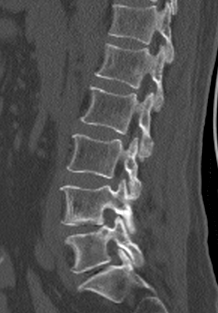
Lumbar CT, 5 sagittal slices.
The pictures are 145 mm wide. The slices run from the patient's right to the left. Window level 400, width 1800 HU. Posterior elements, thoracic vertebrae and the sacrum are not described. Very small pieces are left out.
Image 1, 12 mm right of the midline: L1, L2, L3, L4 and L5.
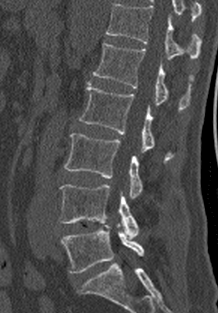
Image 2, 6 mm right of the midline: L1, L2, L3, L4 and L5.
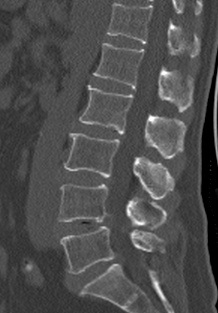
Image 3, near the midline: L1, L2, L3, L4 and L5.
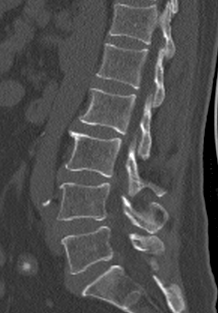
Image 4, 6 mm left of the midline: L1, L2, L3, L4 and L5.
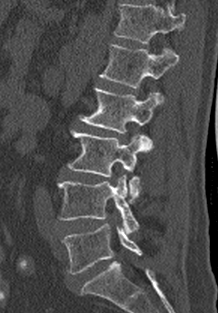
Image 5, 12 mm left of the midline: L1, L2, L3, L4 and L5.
Summary: Trabecular attenuation: 100 HU at L1, 100 HU at L2, 80 HU at L3, 100 HU at L4 and 100 HU at L5. Lordosis from the top of L1 to the bottom of L5 measures about 35°. Inside its endplates, L1 is about 22 mm high at the front, 20 mm centrally and 23 mm at the back. Inside its endplates, L5 is about 24 mm high at the front, 18 mm centrally and 19 mm at the back.